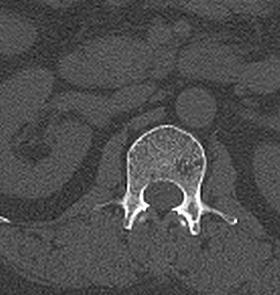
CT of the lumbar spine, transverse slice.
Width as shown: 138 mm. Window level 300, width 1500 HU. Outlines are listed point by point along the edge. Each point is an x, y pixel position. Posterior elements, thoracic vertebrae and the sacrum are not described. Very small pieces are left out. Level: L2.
The L2 vertebral body is shown. It measures about 37 mm across and 33 mm from front to back on this slice. Trabecular attenuation at L2 is about 160 HU.
L2 body: outline 162,127 177,129 198,144 204,168 196,194 188,194 170,178 155,178 139,192 131,191 129,154 142,137.